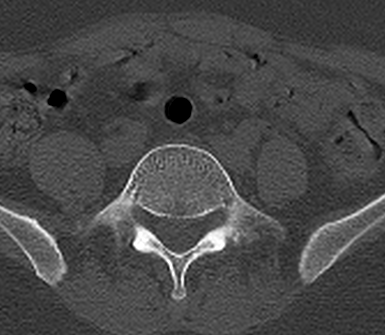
Lumbar CT, transverse slice.
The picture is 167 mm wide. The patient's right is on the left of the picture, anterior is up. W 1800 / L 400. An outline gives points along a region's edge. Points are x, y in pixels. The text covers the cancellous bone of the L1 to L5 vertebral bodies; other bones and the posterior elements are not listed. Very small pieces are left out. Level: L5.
The L5 vertebral body is shown. Cross-sectional area of the cancellous bone of L5: about 10.4 cm². The cancellous bone of L5 measures about 190 HU.
Body of L5: outline 162,146 189,146 213,158 240,204 179,217 124,202 138,166.